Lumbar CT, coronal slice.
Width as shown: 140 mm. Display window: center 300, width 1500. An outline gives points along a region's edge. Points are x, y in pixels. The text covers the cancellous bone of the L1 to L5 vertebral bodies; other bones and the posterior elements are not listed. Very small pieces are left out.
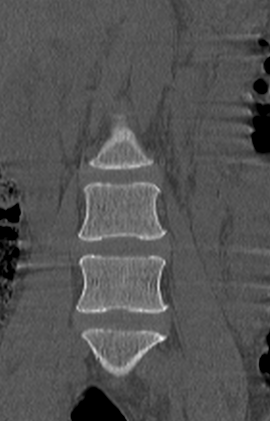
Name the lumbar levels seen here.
L2, L3, L4 and L5.
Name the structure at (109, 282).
The L4 body.
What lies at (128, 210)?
The L3 body.
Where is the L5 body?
Outline 88,331 141,332 155,334 160,339 139,352 127,367 114,369 88,341 85,335.
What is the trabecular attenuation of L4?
The cancellous bone of L4 measures about 200 HU.